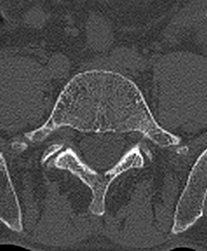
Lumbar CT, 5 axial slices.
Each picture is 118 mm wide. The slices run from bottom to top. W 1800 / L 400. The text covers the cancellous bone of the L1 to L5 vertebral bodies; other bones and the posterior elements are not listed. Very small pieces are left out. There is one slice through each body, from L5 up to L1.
Image 1, axial: L5, about 100 HU.
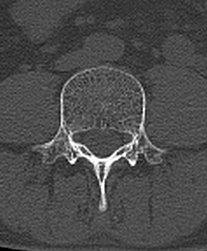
Image 2, axial: L4, about 90 HU.
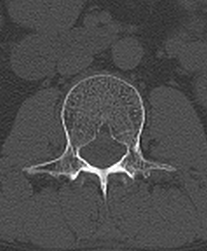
Image 3, axial: L3, about 100 HU.
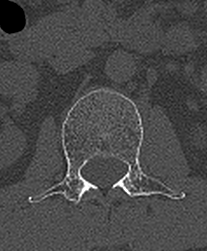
Image 4, axial: L2, about 100 HU.
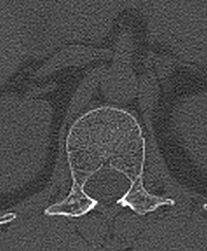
Image 5, axial: L1, about 100 HU.
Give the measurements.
Trabecular attenuation: 110 HU at L1, 100 HU at L2, 110 HU at L3, 100 HU at L4 and 110 HU at L5.